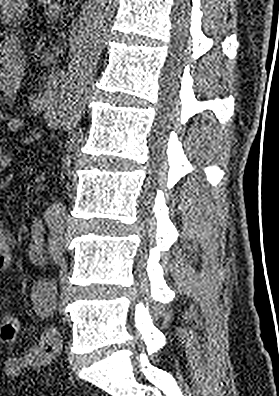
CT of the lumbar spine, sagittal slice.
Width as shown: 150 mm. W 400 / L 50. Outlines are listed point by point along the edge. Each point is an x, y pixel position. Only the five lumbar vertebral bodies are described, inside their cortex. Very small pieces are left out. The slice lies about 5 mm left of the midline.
The slice cuts through L1, L2, L3, L4 and L5. The angle between the upper endplate of L1 and the lower endplate of L5 is about 20°. Inside its endplates, L4 is about 24 mm high at the front, 22 mm centrally and 24 mm at the back.
The body of L1 is at outline 113,44 128,50 165,50 156,75 153,100 141,94 100,87 111,65.
Body of L2: outline 94,104 152,111 145,135 145,159 85,150 94,127.
Body of L3: outline 82,172 140,172 139,189 132,200 133,219 111,215 76,215 74,213 79,201.
The body of L4 is at outline 86,237 137,239 128,267 130,281 127,284 118,280 72,280 78,266 79,252 74,243.
The body of L5 is at outline 117,301 126,301 122,326 127,338 74,351 76,323 70,307 79,302.